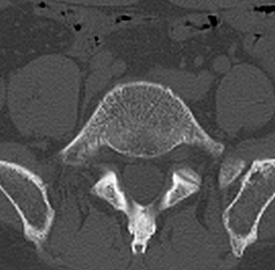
Lumbar spine CT, axial slice.
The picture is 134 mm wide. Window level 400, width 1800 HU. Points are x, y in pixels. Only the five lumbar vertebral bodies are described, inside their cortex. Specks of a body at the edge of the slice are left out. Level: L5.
The body of L5 is at (140, 119).
The L5 vertebral body is shown. It measures about 58 mm across and 35 mm from front to back on this slice. Trabecular attenuation at L5 is about 170 HU.